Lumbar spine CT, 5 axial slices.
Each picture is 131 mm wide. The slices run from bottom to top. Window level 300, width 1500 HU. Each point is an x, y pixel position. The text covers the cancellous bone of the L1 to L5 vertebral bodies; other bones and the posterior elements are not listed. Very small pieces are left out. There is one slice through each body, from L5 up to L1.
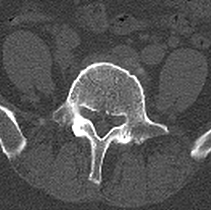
Image 1, axial: body of L5 at (105, 87).
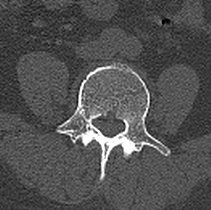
Image 2, axial: body of L4 at (119, 88).
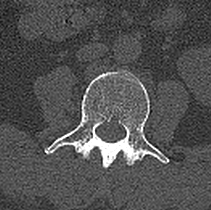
Image 3, axial: body of L3 at (121, 94).
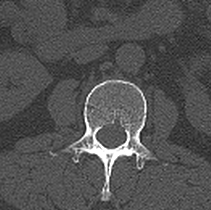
Image 4, axial: body of L2 at (123, 101).
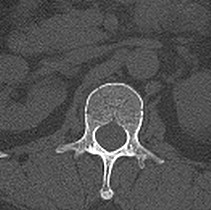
Image 5, axial: body of L1 at (118, 102).
Trabecular attenuation: 170 HU at L1, 160 HU at L2, 150 HU at L3, 150 HU at L4 and 220 HU at L5.